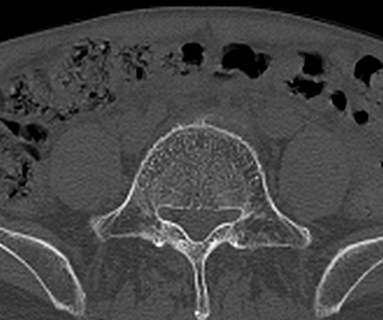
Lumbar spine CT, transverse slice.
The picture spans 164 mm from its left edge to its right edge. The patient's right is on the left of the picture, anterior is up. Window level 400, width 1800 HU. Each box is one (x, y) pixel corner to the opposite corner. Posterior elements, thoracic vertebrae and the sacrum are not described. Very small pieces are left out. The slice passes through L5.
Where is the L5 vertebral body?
Box (132, 125) to (270, 215).
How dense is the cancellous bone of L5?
The cancellous bone of L5 measures about 90 HU.